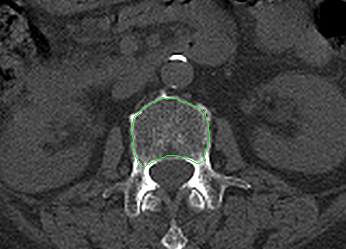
CT of the lumbar spine, transverse slice, with regions outlined in color.
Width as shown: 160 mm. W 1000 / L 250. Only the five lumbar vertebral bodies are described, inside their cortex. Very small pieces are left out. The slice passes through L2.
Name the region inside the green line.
The L2 body.